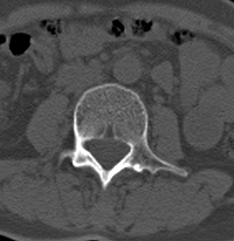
Lumbar spine CT, three planes.
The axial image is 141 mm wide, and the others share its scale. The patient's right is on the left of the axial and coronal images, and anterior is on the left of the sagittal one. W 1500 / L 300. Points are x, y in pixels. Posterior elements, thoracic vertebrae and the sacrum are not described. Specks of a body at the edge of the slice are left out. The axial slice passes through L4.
Image 1, axial: L4 vertebral body at (110, 108).
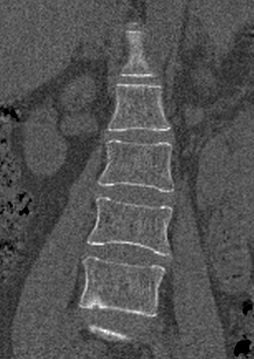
Image 2, coronal: L1 vertebral body at (136, 68); L2 vertebral body at (138, 106); L3 vertebral body at (128, 164); L4 vertebral body at (116, 221); L5 vertebral body at (123, 286).
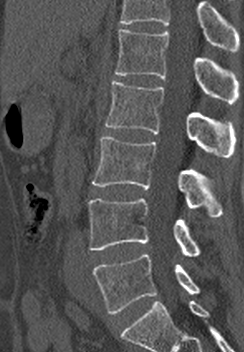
Image 3, sagittal: L1 vertebral body at (141, 53); L2 vertebral body at (132, 108); L3 vertebral body at (120, 162); L4 vertebral body at (110, 222); L5 vertebral body at (121, 283).
Trabecular attenuation: 100 HU at L1, 110 HU at L2, 100 HU at L3, 110 HU at L4 and 120 HU at L5. Lordosis from the top of L1 to the bottom of L5 measures about 35°. Inside its endplates, L2 is about 26 mm high at the front, 22 mm centrally and 25 mm at the back. Inside its endplates, L1 is about 26 mm high at the front, 22 mm centrally and 24 mm at the back.